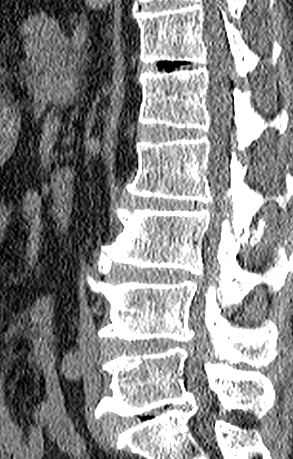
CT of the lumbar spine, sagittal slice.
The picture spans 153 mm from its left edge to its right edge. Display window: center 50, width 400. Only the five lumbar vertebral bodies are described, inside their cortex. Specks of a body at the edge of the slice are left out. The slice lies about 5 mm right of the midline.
- The slice shows the L1, L2, L3, L4 and L5 vertebral bodies.
- Trabecular attenuation: 120 HU at L1, 130 HU at L2, 150 HU at L3, 160 HU at L4 and 140 HU at L5.
- The angle from the top of L1 to the bottom of L5 measures less than 10°.
- Inside its endplates, L2 is about 26 mm high at the front, 26 mm centrally and 30 mm at the back.